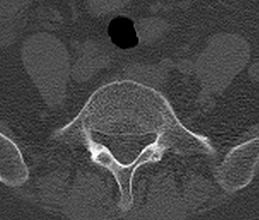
Lumbar CT, 5 axial slices.
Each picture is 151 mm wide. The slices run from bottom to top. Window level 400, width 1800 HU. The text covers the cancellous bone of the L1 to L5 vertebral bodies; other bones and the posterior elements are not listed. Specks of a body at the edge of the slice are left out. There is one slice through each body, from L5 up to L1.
Image 1, axial: L5, about 120 HU.
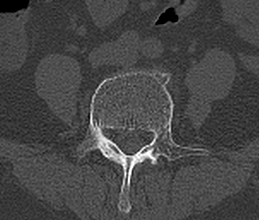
Image 2, axial: L4, about 90 HU.
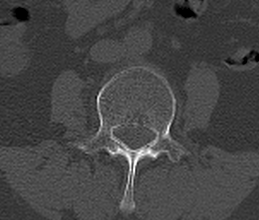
Image 3, axial: L3, about 80 HU.
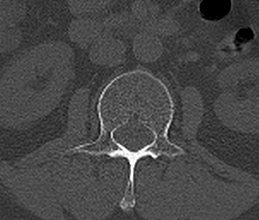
Image 4, axial: L2, about 70 HU.
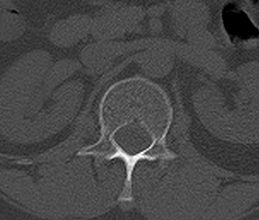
Image 5, axial: L1, about 80 HU.
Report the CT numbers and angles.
Trabecular attenuation: 80 HU at L1, 80 HU at L2, 80 HU at L3, 80 HU at L4 and 100 HU at L5.